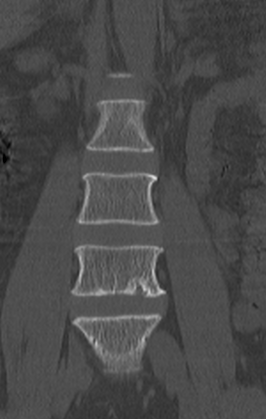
Lumbar spine CT, coronal slice.
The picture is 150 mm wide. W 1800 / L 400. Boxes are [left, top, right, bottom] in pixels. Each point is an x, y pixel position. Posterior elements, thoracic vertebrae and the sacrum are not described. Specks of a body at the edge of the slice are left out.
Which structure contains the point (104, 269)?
The body of L4.
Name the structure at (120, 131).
The body of L2.
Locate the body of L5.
Box [79, 316, 158, 358].
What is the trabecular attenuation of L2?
The cancellous bone of L2 measures about 130 HU.